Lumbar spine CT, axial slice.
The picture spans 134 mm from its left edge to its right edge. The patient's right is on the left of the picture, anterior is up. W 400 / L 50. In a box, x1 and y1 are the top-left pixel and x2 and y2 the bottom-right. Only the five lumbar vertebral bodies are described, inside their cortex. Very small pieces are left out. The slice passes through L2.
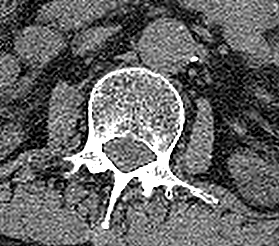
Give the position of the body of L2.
Box x1=91 y1=70 x2=180 y2=153.
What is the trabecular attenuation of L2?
Mean attenuation inside L2: about 80 HU.